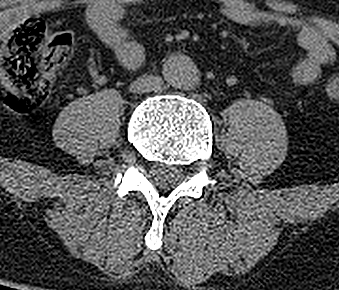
CT of the lumbar spine, axial slice.
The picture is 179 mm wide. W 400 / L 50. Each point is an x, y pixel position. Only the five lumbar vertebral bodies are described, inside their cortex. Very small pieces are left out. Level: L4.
The slice cuts through the L4 vertebral body. It measures about 42 mm across and 34 mm from front to back on this slice.
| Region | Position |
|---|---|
| L4 vertebral body | (172, 129) |